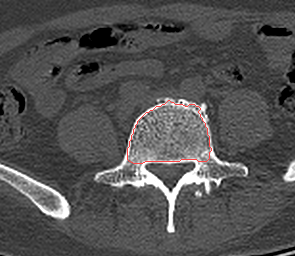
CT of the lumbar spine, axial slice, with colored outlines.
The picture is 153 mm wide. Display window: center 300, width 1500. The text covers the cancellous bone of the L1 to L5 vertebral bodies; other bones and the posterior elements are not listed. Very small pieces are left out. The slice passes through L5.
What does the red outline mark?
The cancellous bone of the body of L5. The cancellous bone of L5 measures about 280 HU.